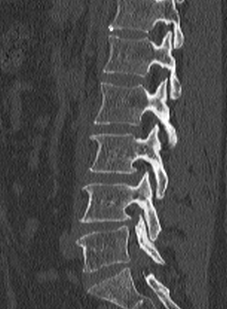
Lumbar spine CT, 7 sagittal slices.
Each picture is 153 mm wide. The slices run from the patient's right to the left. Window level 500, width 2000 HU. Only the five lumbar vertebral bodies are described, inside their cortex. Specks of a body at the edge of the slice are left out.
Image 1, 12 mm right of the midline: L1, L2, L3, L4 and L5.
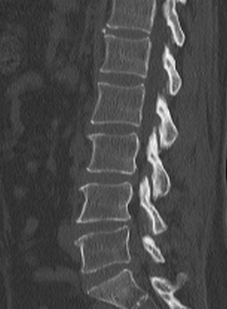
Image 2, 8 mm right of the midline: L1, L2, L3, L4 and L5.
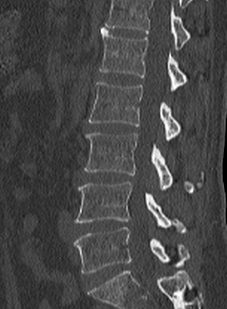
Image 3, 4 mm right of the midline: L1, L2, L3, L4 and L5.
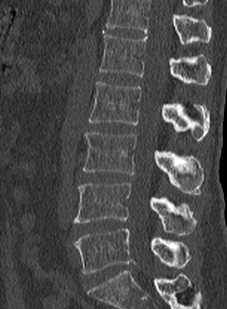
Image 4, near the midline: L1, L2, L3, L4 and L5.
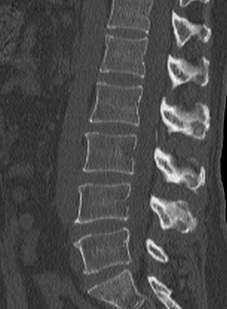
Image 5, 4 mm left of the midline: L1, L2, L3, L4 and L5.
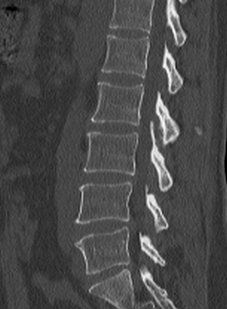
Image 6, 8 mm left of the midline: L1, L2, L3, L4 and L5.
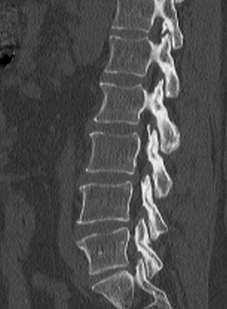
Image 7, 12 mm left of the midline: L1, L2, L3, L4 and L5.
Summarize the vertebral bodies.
The cancellous bone measures about 150 HU at L1, 140 HU at L2, 130 HU at L3, 130 HU at L4 and 130 HU at L5. Lordosis from the top of L1 to the bottom of L5 measures about 20°. Heights of L1 within the cortex: about 24 mm anterior, 22 mm central, 24 mm posterior. Inside its endplates, L3 is about 26 mm high at the front, 24 mm centrally and 26 mm at the back.